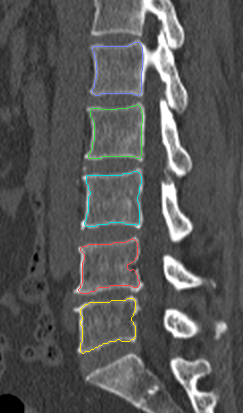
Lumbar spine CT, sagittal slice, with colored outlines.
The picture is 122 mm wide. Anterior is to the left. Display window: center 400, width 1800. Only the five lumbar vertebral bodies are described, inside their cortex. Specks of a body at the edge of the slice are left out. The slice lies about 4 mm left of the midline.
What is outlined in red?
The body of L4.
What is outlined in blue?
The body of L1.
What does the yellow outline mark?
The cancellous bone of the body of L5. Trabecular attenuation at L5 is about 150 HU.
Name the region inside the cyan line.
The body of L3. The cancellous bone of L3 measures about 200 HU.
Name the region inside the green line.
The body of L2.